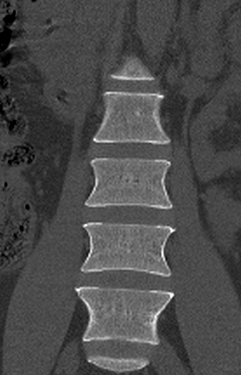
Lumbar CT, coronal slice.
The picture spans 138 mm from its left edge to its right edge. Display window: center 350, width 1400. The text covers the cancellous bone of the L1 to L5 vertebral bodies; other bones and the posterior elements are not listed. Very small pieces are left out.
Findings: The slice cuts through L1, L2, L3, L4 and L5. Trabecular attenuation: 220 HU at L2, 250 HU at L3, 250 HU at L4 and 240 HU at L5.